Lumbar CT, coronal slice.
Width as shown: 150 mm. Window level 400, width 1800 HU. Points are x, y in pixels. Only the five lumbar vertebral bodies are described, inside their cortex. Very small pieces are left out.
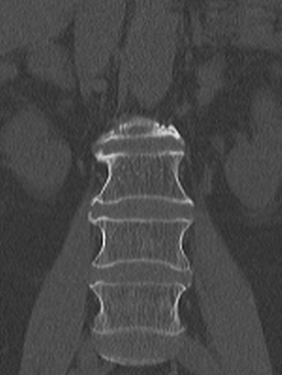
{"body of L2": "(140, 130)", "body of L3": "(141, 175)", "body of L4": "(125, 239)", "body of L5": "(125, 305)"}
Lumbar vertebral bodies on this slice: L2, L3, L4 and L5. Trabecular attenuation: 50 HU at L3, 60 HU at L4 and 80 HU at L5.